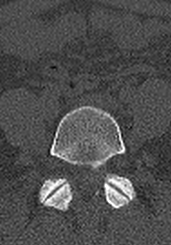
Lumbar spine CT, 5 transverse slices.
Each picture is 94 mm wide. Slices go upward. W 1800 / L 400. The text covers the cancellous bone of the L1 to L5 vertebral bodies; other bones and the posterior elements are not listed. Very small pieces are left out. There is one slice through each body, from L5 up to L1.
Image 1, axial: L5, about 240 HU.
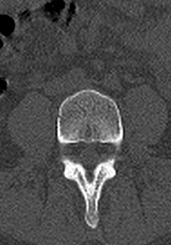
Image 2, axial: L4, about 220 HU.
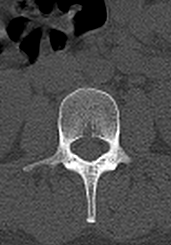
Image 3, axial: L3, about 260 HU.
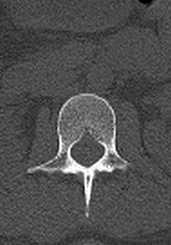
Image 4, axial: L2, about 260 HU.
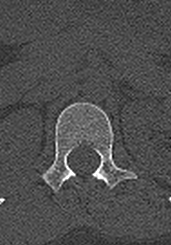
Image 5, axial: L1, about 240 HU.
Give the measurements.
Trabecular attenuation: 220 HU at L1, 230 HU at L2, 230 HU at L3, 220 HU at L4 and 230 HU at L5.